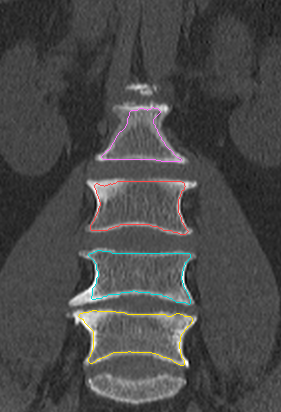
Lumbar spine CT, coronal slice, with outlines drawn in.
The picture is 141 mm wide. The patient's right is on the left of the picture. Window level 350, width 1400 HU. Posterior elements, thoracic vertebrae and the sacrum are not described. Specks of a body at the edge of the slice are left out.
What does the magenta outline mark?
The cancellous bone of the L2 body. The cancellous bone of L2 measures about 150 HU.
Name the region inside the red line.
The cancellous bone of the L3 body. Trabecular attenuation at L3 is about 150 HU.
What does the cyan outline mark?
The L4 body.
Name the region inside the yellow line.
The L5 body. Trabecular attenuation at L5 is about 200 HU.